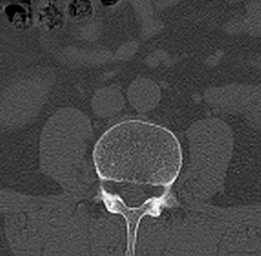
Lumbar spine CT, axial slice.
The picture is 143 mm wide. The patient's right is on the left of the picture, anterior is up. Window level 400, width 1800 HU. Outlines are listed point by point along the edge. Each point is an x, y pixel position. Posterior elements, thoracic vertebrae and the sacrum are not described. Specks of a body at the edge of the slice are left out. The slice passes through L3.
The body of L3 is at outline (127, 122) (154, 125) (175, 138) (180, 166) (171, 182) (116, 180) (100, 174) (95, 158) (98, 144) (111, 129).
Findings: The L3 vertebral body is shown. Here it is about 47 mm across and 33 mm from front to back.